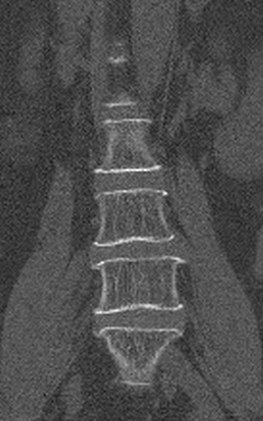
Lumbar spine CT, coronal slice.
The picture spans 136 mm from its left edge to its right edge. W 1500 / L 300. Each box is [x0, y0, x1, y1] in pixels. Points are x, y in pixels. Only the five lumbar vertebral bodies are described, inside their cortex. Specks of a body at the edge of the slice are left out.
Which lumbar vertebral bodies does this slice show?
L2, L3, L4 and L5.
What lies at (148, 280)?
The L4 body.
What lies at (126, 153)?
The L2 body.
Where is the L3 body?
Box [99, 190, 170, 244].
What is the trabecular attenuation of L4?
Trabecular attenuation at L4 is about 60 HU.